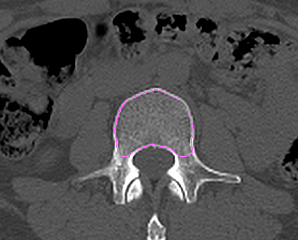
CT of the lumbar spine, axial slice, with regions outlined in color.
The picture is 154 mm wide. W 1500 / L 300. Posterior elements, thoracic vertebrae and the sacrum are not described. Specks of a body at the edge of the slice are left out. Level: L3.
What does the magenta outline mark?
The cancellous bone of the L3 body.